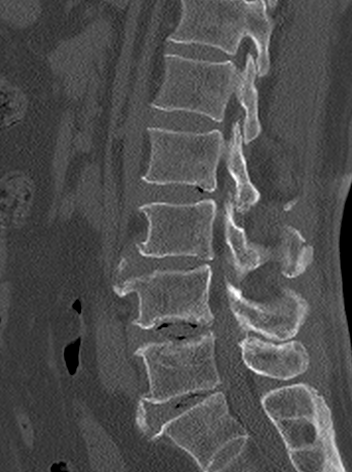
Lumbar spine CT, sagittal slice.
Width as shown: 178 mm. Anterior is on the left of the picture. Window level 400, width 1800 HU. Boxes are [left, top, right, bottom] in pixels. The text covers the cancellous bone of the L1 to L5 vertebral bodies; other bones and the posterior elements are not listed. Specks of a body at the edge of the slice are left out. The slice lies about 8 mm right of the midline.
- The slice shows the L1, L2, L3, L4 and L5 vertebral bodies.
- The cancellous bone measures about 100 HU at L1, 100 HU at L2, 90 HU at L3, 100 HU at L4 and 100 HU at L5.
L1 body: box [155, 56, 233, 119].
Position of the L2 body: box [147, 130, 219, 189].
The L3 body is at box [141, 201, 212, 258].
Position of the L4 body: box [132, 268, 209, 327].
Position of the L5 body: box [141, 337, 217, 401].